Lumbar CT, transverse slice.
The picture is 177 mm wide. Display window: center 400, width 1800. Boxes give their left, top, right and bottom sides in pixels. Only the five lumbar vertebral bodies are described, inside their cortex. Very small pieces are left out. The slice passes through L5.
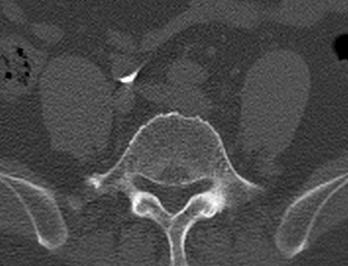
The slice cuts through the L5 vertebral body. Cross-sectional area of the cancellous bone of L5: about 13.9 cm². Mean attenuation inside L5: about 100 HU.
Position of the L5 body: box left=118, top=115, right=231, bottom=183.